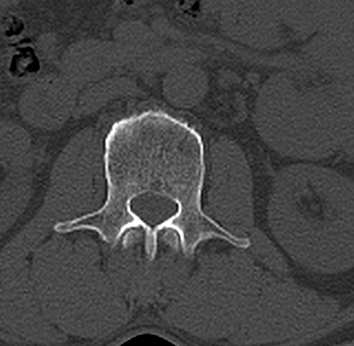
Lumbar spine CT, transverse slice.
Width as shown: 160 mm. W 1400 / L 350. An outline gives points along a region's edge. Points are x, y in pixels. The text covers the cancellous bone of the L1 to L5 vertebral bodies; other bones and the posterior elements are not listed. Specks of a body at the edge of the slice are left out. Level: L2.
- The slice cuts through the L2 vertebral body.
- It measures about 43 mm across and 42 mm from front to back on this slice.
The L2 vertebral body is at outline 148,114 180,124 199,141 204,170 193,208 159,191 139,192 123,205 112,201 109,144, leaving out outline 142,123 153,124 155,126 152,131 148,132 145,136 145,133 140,130.